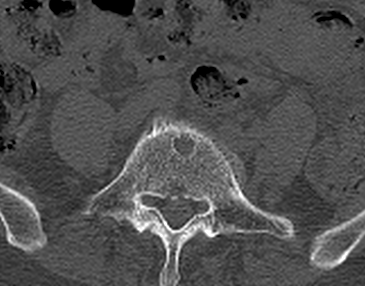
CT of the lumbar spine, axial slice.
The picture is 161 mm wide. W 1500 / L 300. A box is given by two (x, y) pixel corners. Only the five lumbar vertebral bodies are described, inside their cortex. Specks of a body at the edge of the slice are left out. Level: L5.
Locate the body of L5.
Box (117, 133)-(236, 203).
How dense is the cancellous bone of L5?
The cancellous bone of L5 measures about 140 HU.